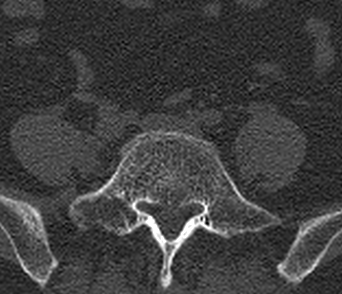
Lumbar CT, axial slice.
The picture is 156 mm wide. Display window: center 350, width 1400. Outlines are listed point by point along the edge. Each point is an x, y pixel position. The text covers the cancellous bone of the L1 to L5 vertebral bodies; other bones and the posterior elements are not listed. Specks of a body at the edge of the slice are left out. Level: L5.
Findings: The L5 vertebral body is shown. The cancellous bone of L5 covers about 13.4 cm² here.
L5 body: outline (146, 135) (175, 135) (208, 146) (231, 183) (233, 200) (219, 205) (148, 199) (129, 203) (107, 196) (122, 163).